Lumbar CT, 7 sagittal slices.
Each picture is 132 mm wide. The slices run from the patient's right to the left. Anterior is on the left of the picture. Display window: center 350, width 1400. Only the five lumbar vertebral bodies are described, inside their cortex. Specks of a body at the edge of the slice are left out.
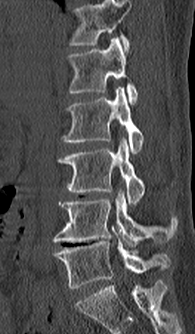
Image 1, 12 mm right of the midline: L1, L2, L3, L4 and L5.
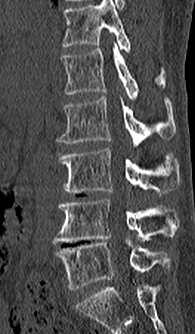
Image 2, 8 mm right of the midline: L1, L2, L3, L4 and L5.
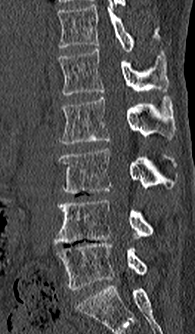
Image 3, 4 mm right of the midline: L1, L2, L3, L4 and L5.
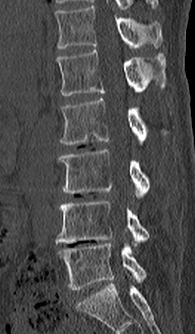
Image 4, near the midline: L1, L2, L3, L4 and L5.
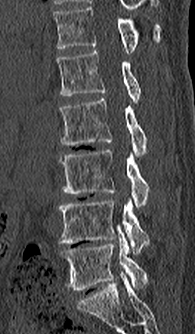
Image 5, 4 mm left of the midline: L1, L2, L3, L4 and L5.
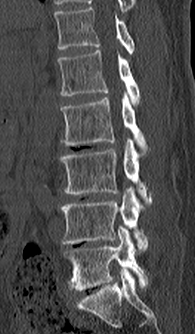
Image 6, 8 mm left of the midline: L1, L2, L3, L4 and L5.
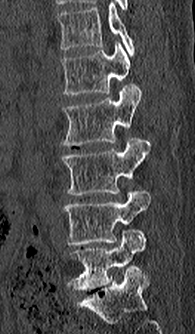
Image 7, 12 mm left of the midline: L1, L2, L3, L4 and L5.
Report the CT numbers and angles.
Trabecular attenuation: 120 HU at L1, 120 HU at L2, 100 HU at L3, 110 HU at L4 and 140 HU at L5. Lordosis from the top of L1 to the bottom of L5 measures about 10°. Heights of L4 within the cortex: about 23 mm anterior, 19 mm central, 24 mm posterior. Inside its endplates, L2 is about 25 mm high at the front, 22 mm centrally and 26 mm at the back.